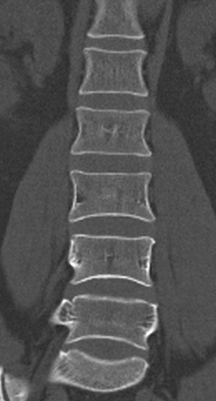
CT of the lumbar spine, coronal slice.
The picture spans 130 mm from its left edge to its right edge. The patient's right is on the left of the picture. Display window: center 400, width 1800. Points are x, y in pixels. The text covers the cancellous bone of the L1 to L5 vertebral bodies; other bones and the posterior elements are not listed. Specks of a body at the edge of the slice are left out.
The slice cuts through L1, L2, L3, L4 and L5.
The L1 body is at (108, 71).
L2 body: (101, 131).
The L3 body is at (95, 194).
L4 body: (95, 256).
L5 body: (130, 320).